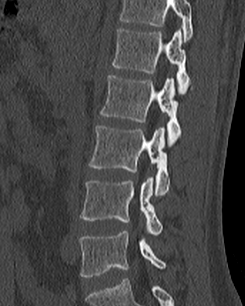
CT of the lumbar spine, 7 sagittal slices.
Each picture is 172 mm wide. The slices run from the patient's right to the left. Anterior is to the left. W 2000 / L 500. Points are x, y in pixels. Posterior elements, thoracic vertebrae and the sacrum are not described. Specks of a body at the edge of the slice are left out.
Image 1, 12 mm right of the midline: body of L1 at (137, 51); body of L2 at (126, 99); body of L3 at (115, 148); body of L4 at (103, 200); body of L5 at (97, 253).
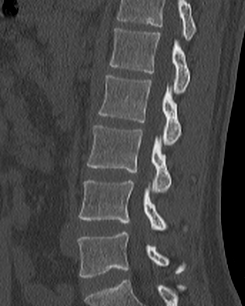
Image 2, 8 mm right of the midline: body of L1 at (132, 50); body of L2 at (125, 98); body of L3 at (112, 148); body of L4 at (102, 200); body of L5 at (96, 254).
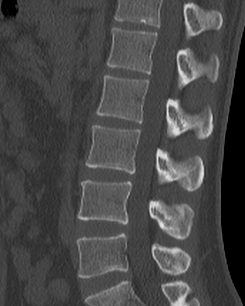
Image 3, 4 mm right of the midline: body of L1 at (133, 50); body of L2 at (121, 98); body of L3 at (111, 148); body of L4 at (100, 200); body of L5 at (95, 255).
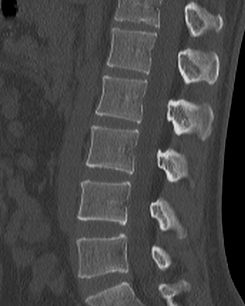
Image 4, near the midline: body of L1 at (129, 50); body of L2 at (120, 98); body of L3 at (109, 149); body of L4 at (100, 200); body of L5 at (95, 255).
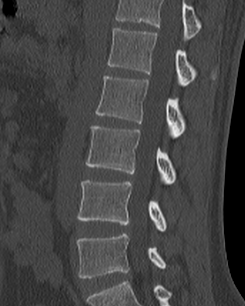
Image 5, 4 mm left of the midline: body of L1 at (129, 50); body of L2 at (121, 98); body of L3 at (110, 148); body of L4 at (100, 200); body of L5 at (95, 255).
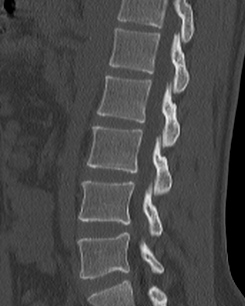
Image 6, 8 mm left of the midline: body of L1 at (131, 50); body of L2 at (123, 98); body of L3 at (111, 148); body of L4 at (101, 201); body of L5 at (97, 255).
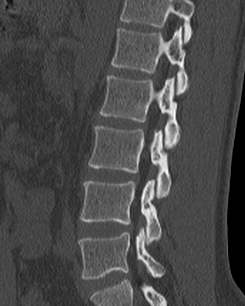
Image 7, 12 mm left of the midline: body of L1 at (140, 51); body of L2 at (127, 99); body of L3 at (114, 148); body of L4 at (103, 201); body of L5 at (99, 255).
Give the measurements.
The cancellous bone measures about 200 HU at L1, 200 HU at L2, 190 HU at L3, 190 HU at L4 and 190 HU at L5. The angle between the upper endplate of L1 and the lower endplate of L5 is about 20°. Heights of L4 within the cortex: about 24 mm anterior, 24 mm central, 24 mm posterior. Inside its endplates, L1 is about 26 mm high at the front, 23 mm centrally and 26 mm at the back.